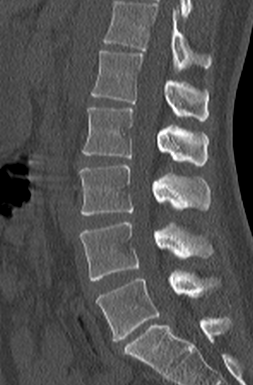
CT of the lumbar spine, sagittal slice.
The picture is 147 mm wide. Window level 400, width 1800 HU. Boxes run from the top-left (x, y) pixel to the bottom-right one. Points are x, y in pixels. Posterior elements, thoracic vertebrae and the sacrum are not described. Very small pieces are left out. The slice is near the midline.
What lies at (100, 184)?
The L3 vertebral body.
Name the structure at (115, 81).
The L1 vertebral body.
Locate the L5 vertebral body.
Box (98, 279) to (157, 339).
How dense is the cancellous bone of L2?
The cancellous bone of L2 measures about 200 HU.